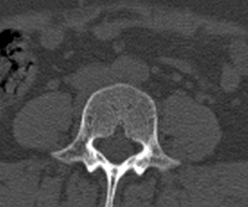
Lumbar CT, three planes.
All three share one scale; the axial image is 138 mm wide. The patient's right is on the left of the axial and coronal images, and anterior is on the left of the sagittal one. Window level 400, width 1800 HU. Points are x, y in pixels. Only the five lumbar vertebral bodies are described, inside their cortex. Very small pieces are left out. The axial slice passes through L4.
Image 1, axial: body of L4 at (122, 104).
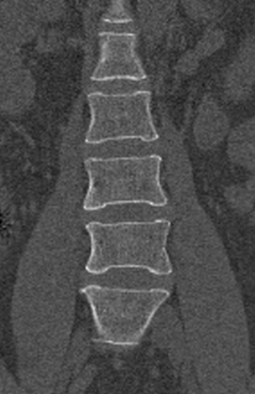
Image 2, coronal: body of L1 at (118, 60); body of L2 at (114, 117); body of L3 at (112, 180); body of L4 at (138, 244); body of L5 at (121, 314).
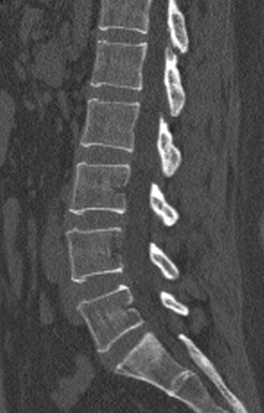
Image 3, sagittal: body of L1 at (120, 65); body of L2 at (109, 124); body of L3 at (96, 187); body of L4 at (89, 251); body of L5 at (108, 316).
Trabecular attenuation: 150 HU at L1, 150 HU at L2, 150 HU at L3, 140 HU at L4 and 170 HU at L5. The angle between the upper endplate of L1 and the lower endplate of L5 is about 45°. Inside its endplates, L1 is about 23 mm high at the front, 22 mm centrally and 23 mm at the back. Inside its endplates, L4 is about 27 mm high at the front, 22 mm centrally and 23 mm at the back.